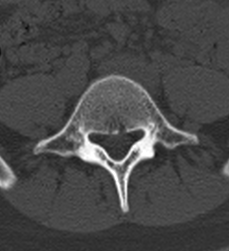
Lumbar spine CT, axial slice.
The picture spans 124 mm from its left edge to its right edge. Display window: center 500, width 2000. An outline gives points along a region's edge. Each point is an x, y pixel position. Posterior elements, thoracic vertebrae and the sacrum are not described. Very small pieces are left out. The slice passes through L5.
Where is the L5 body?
Outline 105,79 123,79 139,86 158,110 158,123 114,133 83,129 74,120 75,113 90,88.
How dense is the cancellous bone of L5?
The cancellous bone of L5 measures about 240 HU.